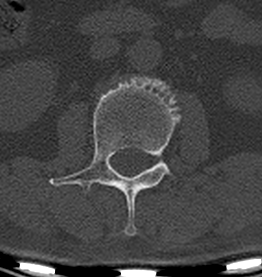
Lumbar CT, axial slice.
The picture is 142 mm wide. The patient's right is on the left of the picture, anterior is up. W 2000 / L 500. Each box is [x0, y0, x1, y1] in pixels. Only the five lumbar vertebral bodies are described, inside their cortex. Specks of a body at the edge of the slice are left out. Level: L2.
The L2 vertebral body is shown. Cross-sectional area of the cancellous bone of L2: about 12.6 cm². Trabecular attenuation at L2 is about 150 HU.
{"body of L2": "box [95, 81, 175, 158]"}